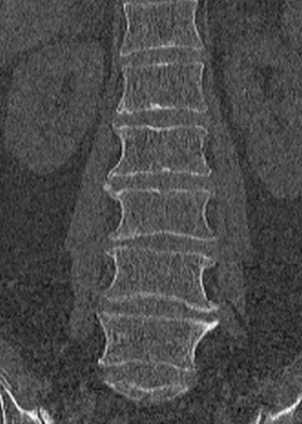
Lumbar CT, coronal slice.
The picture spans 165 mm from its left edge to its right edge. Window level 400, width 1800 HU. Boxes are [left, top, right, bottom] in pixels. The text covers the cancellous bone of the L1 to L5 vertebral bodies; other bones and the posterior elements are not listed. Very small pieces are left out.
The slice shows the L1, L2, L3, L4 and L5 vertebral bodies. Trabecular attenuation: 80 HU at L1, 80 HU at L2, 80 HU at L3, 80 HU at L4 and 90 HU at L5.
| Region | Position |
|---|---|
| L1 body | box [119, 61, 206, 111] |
| L2 body | box [114, 126, 210, 175] |
| L3 body | box [115, 189, 213, 241] |
| L4 body | box [107, 248, 211, 310] |
| L5 body | box [100, 312, 205, 370] |